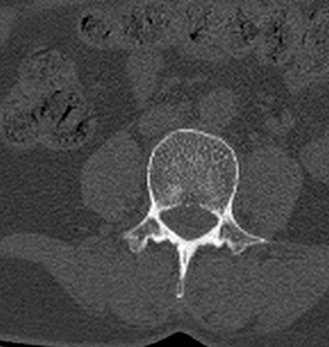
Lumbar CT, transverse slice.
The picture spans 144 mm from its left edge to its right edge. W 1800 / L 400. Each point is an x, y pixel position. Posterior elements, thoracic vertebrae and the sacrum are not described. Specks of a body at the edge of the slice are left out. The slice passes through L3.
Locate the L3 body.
(187, 167).
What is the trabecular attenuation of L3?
Trabecular attenuation at L3 is about 200 HU.